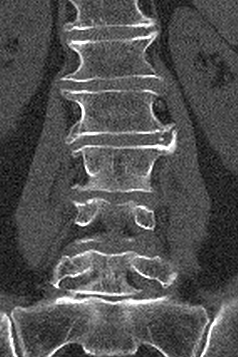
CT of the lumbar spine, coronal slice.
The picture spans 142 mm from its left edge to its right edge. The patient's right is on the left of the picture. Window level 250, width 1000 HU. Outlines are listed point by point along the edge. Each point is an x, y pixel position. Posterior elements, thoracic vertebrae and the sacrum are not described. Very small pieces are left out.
Lumbar vertebral bodies on this slice: L1, L2, L3, L4 and L5. The cancellous bone measures about 60 HU at L1, 70 HU at L2 and 100 HU at L3.
L1 vertebral body: outline 152,35 154,37 144,49 144,59 157,76 83,80 67,78 76,73 83,62 80,53 70,42 82,43 112,38 135,40.
The L2 vertebral body is at outline 123,90 147,91 155,95 151,103 151,114 160,131 73,134 75,127 83,120 83,106 79,102 67,99 64,91 94,93.
L3 vertebral body: outline 104,145 158,147 161,153 154,159 144,179 150,190 123,188 130,177 128,168 124,164 113,163 105,166 99,174 91,174 85,157 78,151 86,147.
L4 vertebral body, in 2 parts: outline 94,200 98,200 100,202 99,209 92,219 87,222 81,221 78,217 78,205 85,204; outline 137,207 143,207 151,213 150,225 143,226 138,222 135,211.
L5 vertebral body, in 3 parts: outline 92,252 103,257 115,257 116,260 112,266 95,260 90,268 81,272 70,273 63,271 64,258 76,258; outline 104,279 115,279 129,291 124,294 106,294 98,291 85,291 83,288 101,282; outline 130,256 138,257 145,261 152,261 157,259 164,270 163,277 162,278 158,275 153,275 147,270 139,270 133,264 133,260.